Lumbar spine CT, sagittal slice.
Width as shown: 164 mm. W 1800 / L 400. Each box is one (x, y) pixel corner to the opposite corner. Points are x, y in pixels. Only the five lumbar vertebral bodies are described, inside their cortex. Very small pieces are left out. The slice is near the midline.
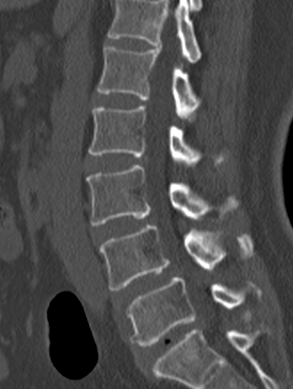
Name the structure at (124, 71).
The L1 vertebral body.
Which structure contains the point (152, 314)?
The L5 vertebral body.
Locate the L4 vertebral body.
Box (103, 228) to (165, 290).
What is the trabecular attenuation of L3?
The cancellous bone of L3 measures about 130 HU.